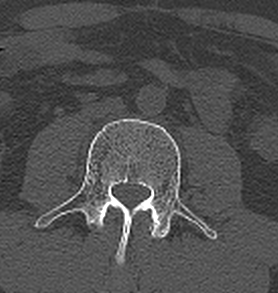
Lumbar CT, axial slice.
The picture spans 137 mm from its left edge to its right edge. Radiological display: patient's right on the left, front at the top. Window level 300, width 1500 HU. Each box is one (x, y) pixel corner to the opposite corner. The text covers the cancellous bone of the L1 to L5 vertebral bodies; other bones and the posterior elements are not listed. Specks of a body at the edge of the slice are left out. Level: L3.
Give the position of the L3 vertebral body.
Box (85, 121) to (179, 202).
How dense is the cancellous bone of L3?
Mean attenuation inside L3: about 130 HU.